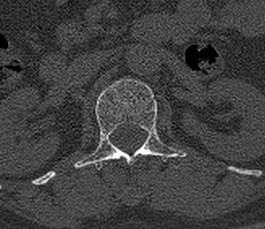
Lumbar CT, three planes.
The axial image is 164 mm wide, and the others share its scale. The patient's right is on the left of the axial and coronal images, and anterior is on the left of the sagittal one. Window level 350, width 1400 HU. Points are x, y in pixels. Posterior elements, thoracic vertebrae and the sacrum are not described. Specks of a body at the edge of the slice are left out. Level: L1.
Image 1, axial: L1 body at (128, 100).
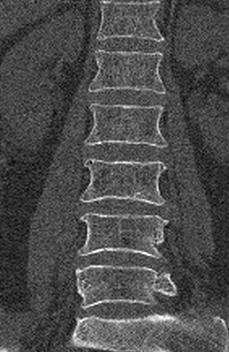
Image 2, coronal: L1 body at (134, 70); L2 body at (111, 123); L3 body at (126, 180); L4 body at (139, 233); L5 body at (111, 284).
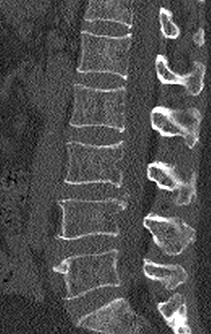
Image 3, sagittal: L1 body at (100, 53); L2 body at (93, 107); L3 body at (88, 163); L4 body at (80, 217); L5 body at (82, 272).
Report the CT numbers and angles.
Trabecular attenuation: 120 HU at L1, 120 HU at L2, 100 HU at L3, 90 HU at L4 and 110 HU at L5. Lordosis from the top of L1 to the bottom of L5 measures about 25°. Inside its endplates, L5 is about 24 mm high at the front, 19 mm centrally and 22 mm at the back. Inside its endplates, L4 is about 24 mm high at the front, 19 mm centrally and 21 mm at the back.